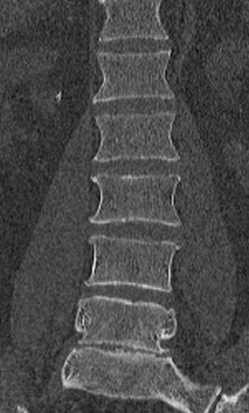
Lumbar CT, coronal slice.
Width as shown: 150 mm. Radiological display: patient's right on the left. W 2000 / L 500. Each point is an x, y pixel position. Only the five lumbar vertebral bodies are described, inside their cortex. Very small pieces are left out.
- The slice cuts through L1, L2, L3, L4 and L5.
- The cancellous bone measures about 160 HU at L1, 160 HU at L2, 160 HU at L3, 180 HU at L4 and 230 HU at L5.
Position of the body of L1: (126, 74).
The body of L2 is at (127, 135).
Position of the body of L3: (146, 197).
The body of L4 is at (143, 262).
The body of L5 is at (105, 320).